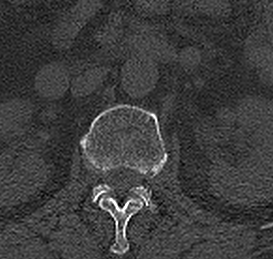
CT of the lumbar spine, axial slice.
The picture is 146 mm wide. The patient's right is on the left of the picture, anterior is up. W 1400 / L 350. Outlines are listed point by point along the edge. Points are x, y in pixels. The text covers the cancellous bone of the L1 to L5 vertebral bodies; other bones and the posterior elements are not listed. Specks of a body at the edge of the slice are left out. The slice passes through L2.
The L2 vertebral body is at outline (119, 108) (134, 108) (155, 120) (163, 148) (158, 167) (140, 170) (120, 163) (103, 168) (88, 155) (86, 142) (93, 124).
The L2 vertebral body is shown. It measures about 41 mm across and 33 mm from front to back on this slice. The cancellous bone of L2 measures about 80 HU.